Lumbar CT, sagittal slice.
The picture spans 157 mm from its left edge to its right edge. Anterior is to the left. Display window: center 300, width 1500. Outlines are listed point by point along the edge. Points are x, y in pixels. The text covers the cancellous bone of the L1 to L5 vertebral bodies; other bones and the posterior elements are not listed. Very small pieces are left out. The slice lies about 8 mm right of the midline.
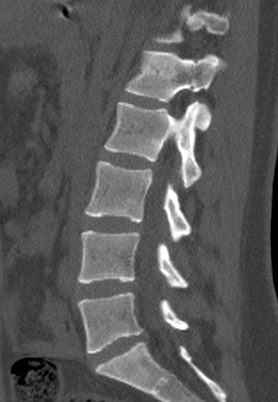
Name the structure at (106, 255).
The body of L4.
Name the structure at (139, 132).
The body of L2.
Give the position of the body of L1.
Outline 161,55 174,55 174,59 180,61 180,69 176,77 177,87 175,93 170,97 170,99 149,97 137,92 130,92 128,87 134,83 140,75 144,75 148,72 146,71 149,64 156,64 157,66 153,69 155,70 160,70 162,73 168,73 173,69 167,64 160,64 159,61 150,59.
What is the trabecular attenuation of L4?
The cancellous bone of L4 measures about 260 HU.